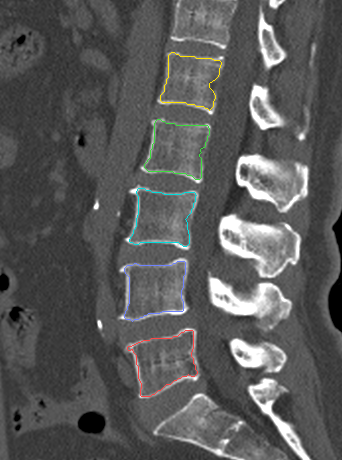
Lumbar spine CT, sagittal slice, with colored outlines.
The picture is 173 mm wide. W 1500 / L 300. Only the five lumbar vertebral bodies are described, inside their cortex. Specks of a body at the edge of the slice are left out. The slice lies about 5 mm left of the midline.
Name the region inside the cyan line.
The L3 body. Mean attenuation inside L3: about 150 HU.
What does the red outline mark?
The L5 body. Mean attenuation inside L5: about 130 HU.
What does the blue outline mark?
The cancellous bone of the L4 body. Mean attenuation inside L4: about 150 HU.
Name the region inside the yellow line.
The cancellous bone of the L1 body.
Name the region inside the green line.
The L2 body.